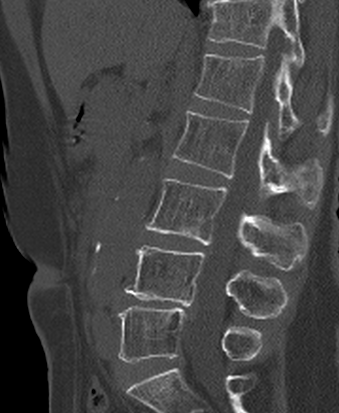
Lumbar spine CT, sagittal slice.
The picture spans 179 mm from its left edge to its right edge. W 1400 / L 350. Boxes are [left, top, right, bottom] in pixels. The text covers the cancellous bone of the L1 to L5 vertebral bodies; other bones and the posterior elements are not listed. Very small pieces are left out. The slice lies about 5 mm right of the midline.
The slice shows the L1, L2, L3, L4 and L5 vertebral bodies. The cancellous bone measures about 80 HU at L1, 60 HU at L2, 80 HU at L3, 60 HU at L4 and 80 HU at L5.
{"L1 body": "box [197, 56, 262, 110]", "L2 body": "box [175, 115, 245, 175]", "L3 body": "box [150, 181, 224, 240]", "L4 body": "box [129, 249, 200, 304]", "L5 body": "box [121, 308, 180, 361]"}